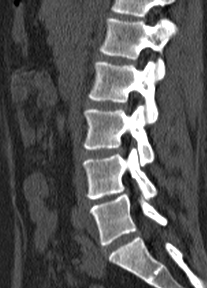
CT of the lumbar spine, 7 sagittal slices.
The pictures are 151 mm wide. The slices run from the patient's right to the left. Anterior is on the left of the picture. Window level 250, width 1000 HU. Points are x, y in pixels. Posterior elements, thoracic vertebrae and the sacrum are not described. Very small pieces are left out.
Image 1, 12 mm right of the midline: body of L1 at (124, 39); body of L2 at (114, 80); body of L3 at (105, 126); body of L4 at (104, 175); body of L5 at (113, 218).
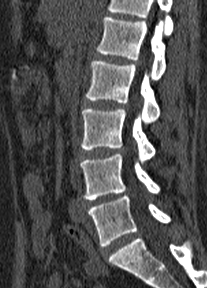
Image 2, 8 mm right of the midline: body of L1 at (122, 38); body of L2 at (110, 81); body of L3 at (103, 128); body of L4 at (102, 176); body of L5 at (113, 219).
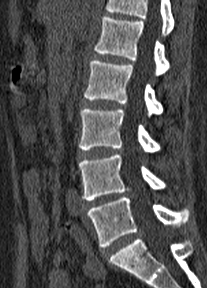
Image 3, 4 mm right of the midline: body of L1 at (119, 38); body of L2 at (107, 81); body of L3 at (98, 130); body of L4 at (100, 177); body of L5 at (112, 220).
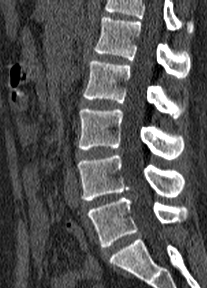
Image 4, near the midline: body of L1 at (115, 39); body of L2 at (104, 76); body of L3 at (95, 124); body of L4 at (96, 179); body of L5 at (112, 221).
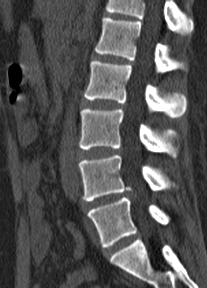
Image 5, 4 mm left of the midline: body of L1 at (117, 35); body of L2 at (107, 80); body of L3 at (99, 128); body of L4 at (97, 177); body of L5 at (113, 221).
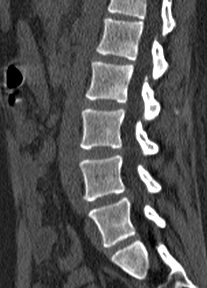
Image 6, 8 mm left of the midline: body of L1 at (120, 39); body of L2 at (109, 81); body of L3 at (101, 128); body of L4 at (101, 176); body of L5 at (113, 220).
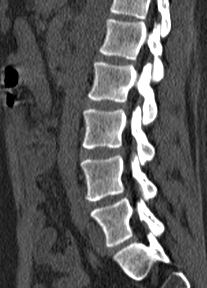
Image 7, 12 mm left of the midline: body of L1 at (124, 38); body of L2 at (112, 80); body of L3 at (104, 127); body of L4 at (103, 176); body of L5 at (113, 218).
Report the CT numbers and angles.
Trabecular attenuation: 250 HU at L1, 260 HU at L2, 240 HU at L3, 240 HU at L4 and 250 HU at L5. Lordosis from the top of L1 to the bottom of L5 measures about 25°. Inside its endplates, L2 is about 26 mm high at the front, 24 mm centrally and 26 mm at the back. Inside its endplates, L5 is about 28 mm high at the front, 23 mm centrally and 24 mm at the back.